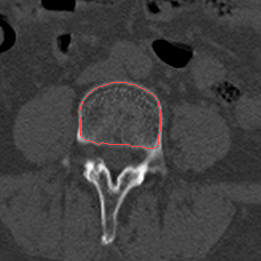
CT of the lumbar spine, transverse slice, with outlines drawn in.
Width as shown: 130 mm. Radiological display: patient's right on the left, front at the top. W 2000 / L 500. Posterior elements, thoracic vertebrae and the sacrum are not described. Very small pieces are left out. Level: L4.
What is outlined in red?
The body of L4.